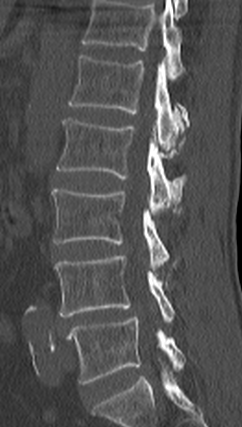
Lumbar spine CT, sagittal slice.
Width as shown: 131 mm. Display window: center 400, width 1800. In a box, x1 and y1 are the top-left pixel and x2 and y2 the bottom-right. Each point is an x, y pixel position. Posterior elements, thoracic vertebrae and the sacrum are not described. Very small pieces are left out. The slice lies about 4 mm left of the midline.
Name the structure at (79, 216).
The L3 vertebral body.
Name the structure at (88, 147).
The L2 vertebral body.
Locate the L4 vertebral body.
Box x1=57 y1=259 x2=127 y2=317.
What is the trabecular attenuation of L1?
The cancellous bone of L1 measures about 70 HU.